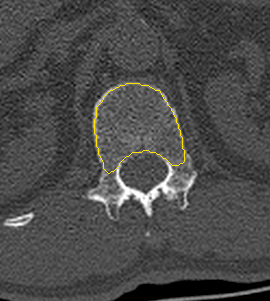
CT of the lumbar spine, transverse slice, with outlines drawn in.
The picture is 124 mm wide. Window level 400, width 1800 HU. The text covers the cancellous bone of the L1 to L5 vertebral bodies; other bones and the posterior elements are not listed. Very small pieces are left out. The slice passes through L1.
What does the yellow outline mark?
The L1 body. Trabecular attenuation at L1 is about 150 HU.